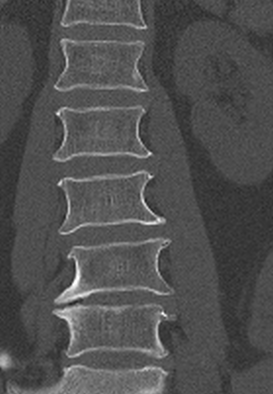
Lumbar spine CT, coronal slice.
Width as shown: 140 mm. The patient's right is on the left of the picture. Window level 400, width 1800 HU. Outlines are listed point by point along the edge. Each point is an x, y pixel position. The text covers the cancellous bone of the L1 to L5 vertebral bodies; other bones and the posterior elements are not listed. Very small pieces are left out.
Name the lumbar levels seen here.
L1, L2, L3, L4 and L5.
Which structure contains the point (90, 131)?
The body of L2.
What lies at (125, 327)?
The body of L5.
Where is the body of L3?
Outline 139,174 148,176 141,198 156,222 120,221 80,225 68,233 63,232 70,213 70,201 62,186 64,180 82,181.
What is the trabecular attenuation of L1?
Mean attenuation inside L1: about 120 HU.